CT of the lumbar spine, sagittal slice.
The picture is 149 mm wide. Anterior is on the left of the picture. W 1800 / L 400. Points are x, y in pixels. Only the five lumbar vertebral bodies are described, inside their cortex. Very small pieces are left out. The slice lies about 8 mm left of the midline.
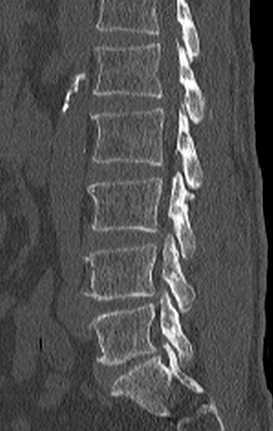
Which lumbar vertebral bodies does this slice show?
L1, L2, L3, L4 and L5.
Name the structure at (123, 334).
The body of L5.
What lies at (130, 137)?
The body of L2.
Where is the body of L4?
(118, 272).
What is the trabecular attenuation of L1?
Mean attenuation inside L1: about 100 HU.